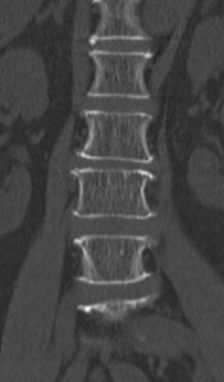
Lumbar spine CT, coronal slice.
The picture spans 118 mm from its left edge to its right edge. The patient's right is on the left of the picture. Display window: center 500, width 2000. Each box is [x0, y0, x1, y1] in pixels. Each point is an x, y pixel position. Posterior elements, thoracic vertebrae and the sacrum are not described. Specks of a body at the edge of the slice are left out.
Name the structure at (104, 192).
The L3 vertebral body.
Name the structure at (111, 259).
The L4 vertebral body.
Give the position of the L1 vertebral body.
Box [92, 52, 146, 96].
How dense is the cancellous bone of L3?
Mean attenuation inside L3: about 120 HU.